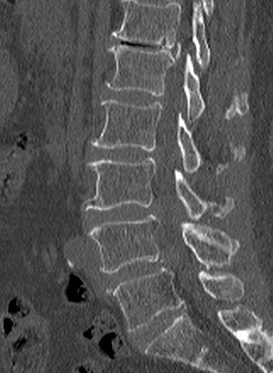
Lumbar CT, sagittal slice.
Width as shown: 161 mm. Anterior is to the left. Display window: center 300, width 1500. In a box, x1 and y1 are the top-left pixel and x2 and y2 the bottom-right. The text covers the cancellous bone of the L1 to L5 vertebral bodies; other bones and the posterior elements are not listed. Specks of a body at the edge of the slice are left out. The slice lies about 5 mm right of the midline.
Lumbar vertebral bodies on this slice: L1, L2, L3, L4 and L5. Trabecular attenuation: 100 HU at L1, 70 HU at L2, 80 HU at L3, 90 HU at L4 and 80 HU at L5. The angle between the upper endplate of L1 and the lower endplate of L5 is about 35°.
The L1 body is at box x1=110 y1=46 x2=173 y2=94.
L2 body: box x1=98 y1=103 x2=159 y2=149.
The L3 body is at box x1=94 y1=161 x2=154 y2=208.
The L4 body is at box x1=94 y1=218 x2=157 y2=273.
Position of the L5 body: box x1=117 y1=271 x2=179 y2=330.